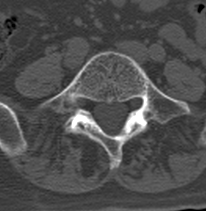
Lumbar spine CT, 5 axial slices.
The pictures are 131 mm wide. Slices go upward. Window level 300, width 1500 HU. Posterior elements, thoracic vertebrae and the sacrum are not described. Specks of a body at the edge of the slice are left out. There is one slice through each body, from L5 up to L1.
Image 1, axial: L5, about 80 HU.
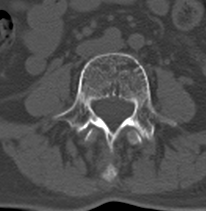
Image 2, axial: L4, about 70 HU.
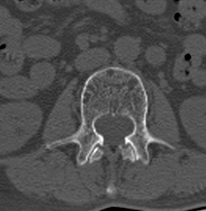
Image 3, axial: L3, about 40 HU.
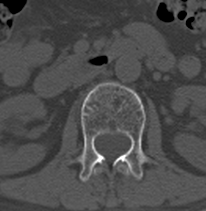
Image 4, axial: L2, about 50 HU.
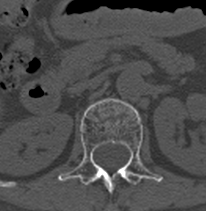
Image 5, axial: L1, about 70 HU.
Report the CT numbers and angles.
- Trabecular attenuation: 60 HU at L1, 60 HU at L2, 60 HU at L3, 70 HU at L4 and 70 HU at L5.